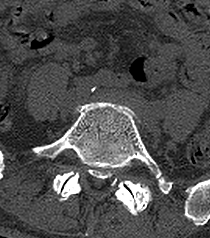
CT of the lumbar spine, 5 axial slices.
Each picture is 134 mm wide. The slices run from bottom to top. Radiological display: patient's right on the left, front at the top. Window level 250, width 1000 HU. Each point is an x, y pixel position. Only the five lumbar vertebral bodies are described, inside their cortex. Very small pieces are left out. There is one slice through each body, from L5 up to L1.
Image 1, axial: L5 body at (106, 135).
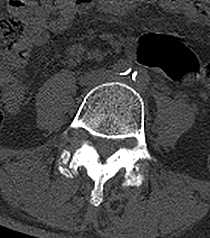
Image 2, axial: L4 body at (114, 110).
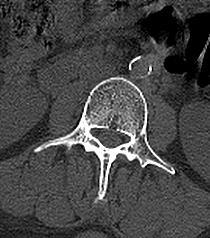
Image 3, axial: L3 body at (117, 98).
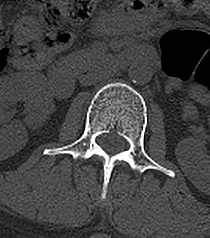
Image 4, axial: L2 body at (118, 104).
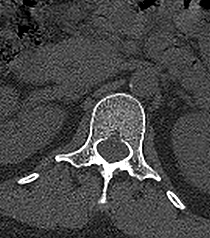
Image 5, axial: L1 body at (120, 112).
Trabecular attenuation: 200 HU at L1, 200 HU at L2, 200 HU at L3, 210 HU at L4 and 220 HU at L5.